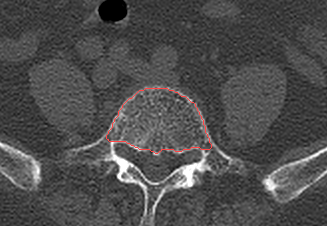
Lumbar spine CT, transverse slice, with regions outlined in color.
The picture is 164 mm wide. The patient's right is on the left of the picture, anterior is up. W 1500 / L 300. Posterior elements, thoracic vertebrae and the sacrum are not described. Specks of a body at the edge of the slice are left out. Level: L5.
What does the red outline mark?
The cancellous bone of the L5 body. The cancellous bone of L5 measures about 110 HU.